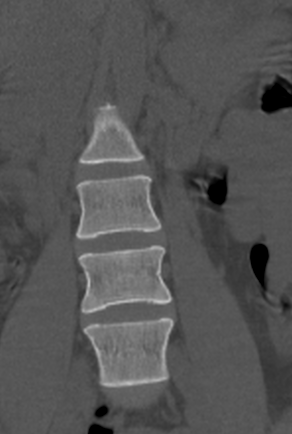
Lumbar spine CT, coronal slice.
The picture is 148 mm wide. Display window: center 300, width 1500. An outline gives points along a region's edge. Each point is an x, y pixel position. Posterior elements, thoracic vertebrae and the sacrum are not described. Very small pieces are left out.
Findings: The slice cuts through L2, L3, L4 and L5. Trabecular attenuation: 200 HU at L2, 210 HU at L3, 240 HU at L4 and 220 HU at L5.
L2 vertebral body: outline 105,121 115,121 128,134 133,148 140,153 140,159 83,160 85,152 93,145 99,125.
Position of the L3 vertebral body: outline 142,177 148,179 147,200 158,228 115,228 80,238 84,215 81,185.
The L4 vertebral body is at outline 156,247 163,250 158,272 161,283 168,291 168,301 124,299 91,311 84,310 90,278 82,263 83,256 150,251.
L5 vertebral body: outline 165,320 172,325 163,348 165,374 156,381 124,382 120,387 107,383 100,354 86,331.